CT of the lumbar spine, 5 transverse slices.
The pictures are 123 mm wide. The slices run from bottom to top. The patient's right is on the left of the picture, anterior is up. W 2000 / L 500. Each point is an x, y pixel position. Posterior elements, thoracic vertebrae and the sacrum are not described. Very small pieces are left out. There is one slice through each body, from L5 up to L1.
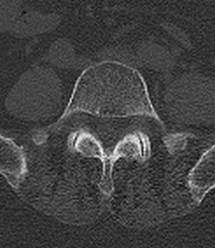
Image 1, axial: L5 body at (112, 90).
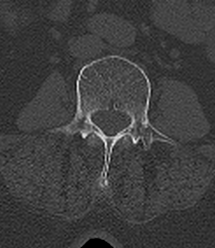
Image 2, axial: L4 body at (112, 82).
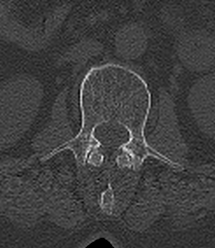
Image 3, axial: L3 body at (117, 93).
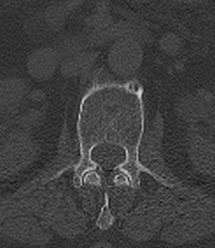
Image 4, axial: L2 body at (111, 113).
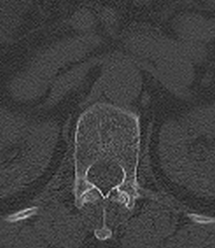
Image 5, axial: L1 body at (103, 130).
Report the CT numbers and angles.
Trabecular attenuation: 80 HU at L1, 80 HU at L2, 70 HU at L3, 60 HU at L4 and 90 HU at L5.